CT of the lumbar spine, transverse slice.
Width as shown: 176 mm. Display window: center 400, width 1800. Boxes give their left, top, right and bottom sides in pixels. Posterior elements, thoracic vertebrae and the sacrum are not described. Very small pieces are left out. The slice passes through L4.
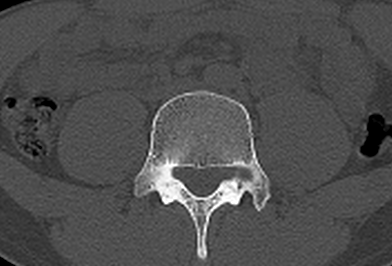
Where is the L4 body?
Box left=153, top=93, right=251, bottom=167.
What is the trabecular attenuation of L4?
Mean attenuation inside L4: about 210 HU.